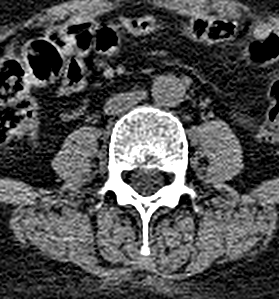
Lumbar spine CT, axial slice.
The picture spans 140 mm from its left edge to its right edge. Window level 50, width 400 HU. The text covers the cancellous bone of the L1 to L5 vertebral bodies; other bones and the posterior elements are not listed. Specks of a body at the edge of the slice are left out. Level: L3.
Findings: The slice cuts through the L3 vertebral body. Cross-sectional area of the cancellous bone of L3: about 8.8 cm².